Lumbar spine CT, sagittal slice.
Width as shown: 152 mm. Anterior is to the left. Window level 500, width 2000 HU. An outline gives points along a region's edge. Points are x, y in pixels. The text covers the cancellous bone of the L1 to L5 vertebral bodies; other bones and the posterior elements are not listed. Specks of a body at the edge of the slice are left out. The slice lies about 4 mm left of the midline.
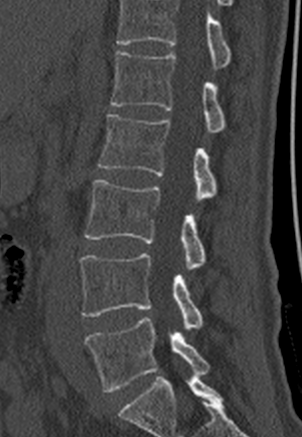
Findings: Lumbar vertebral bodies on this slice: L1, L2, L3, L4 and L5. Lordosis from the top of L1 to the bottom of L5 measures about 35°. Inside its endplates, L4 is about 29 mm high at the front, 21 mm centrally and 23 mm at the back.
L1 vertebral body: outline (119, 55) (174, 59) (166, 82) (170, 91) (169, 107) (157, 103) (115, 103).
L2 vertebral body: outline (111, 116) (146, 124) (166, 123) (164, 140) (158, 147) (160, 172) (140, 166) (101, 166) (109, 141).
The L3 vertebral body is at outline (95, 184) (136, 192) (156, 190) (156, 204) (148, 216) (149, 240) (135, 234) (89, 235).
The L4 vertebral body is at outline (88, 257) (98, 261) (147, 258) (144, 280) (146, 305) (122, 303) (87, 315) (83, 260).
L5 vertebral body: outline (146, 321) (152, 331) (150, 356) (154, 368) (107, 390) (89, 339) (95, 335) (125, 333).